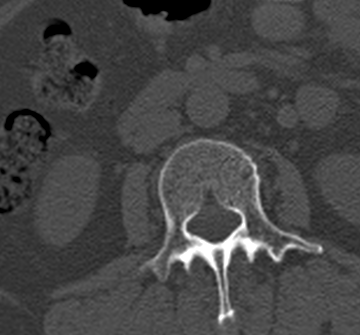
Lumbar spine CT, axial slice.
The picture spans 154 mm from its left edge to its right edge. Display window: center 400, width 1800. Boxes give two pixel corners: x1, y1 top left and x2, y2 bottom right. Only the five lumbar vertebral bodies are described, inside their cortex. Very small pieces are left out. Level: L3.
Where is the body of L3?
Box x1=160 y1=142 x2=256 y2=221.
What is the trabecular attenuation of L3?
The cancellous bone of L3 measures about 130 HU.